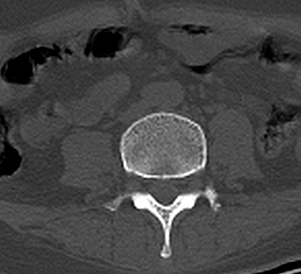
Lumbar spine CT, transverse slice.
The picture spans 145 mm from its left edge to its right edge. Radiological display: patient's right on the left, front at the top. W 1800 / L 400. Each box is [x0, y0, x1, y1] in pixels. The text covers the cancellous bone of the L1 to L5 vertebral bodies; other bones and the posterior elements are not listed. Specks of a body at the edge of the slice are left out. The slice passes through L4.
L4 vertebral body: box [122, 114, 204, 176].
Findings: The L4 vertebral body is shown. Here it is about 40 mm across and 30 mm from front to back. The cancellous bone of L4 measures about 280 HU.